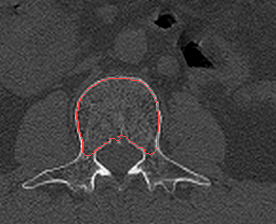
Lumbar spine CT, transverse slice, with colored outlines.
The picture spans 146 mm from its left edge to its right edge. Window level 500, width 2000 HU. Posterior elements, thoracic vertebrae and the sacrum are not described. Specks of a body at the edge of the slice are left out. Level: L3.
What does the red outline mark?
The L3 body.